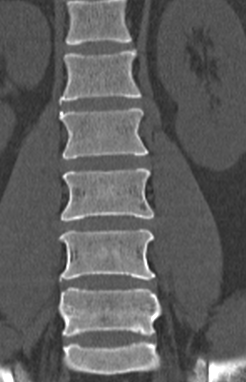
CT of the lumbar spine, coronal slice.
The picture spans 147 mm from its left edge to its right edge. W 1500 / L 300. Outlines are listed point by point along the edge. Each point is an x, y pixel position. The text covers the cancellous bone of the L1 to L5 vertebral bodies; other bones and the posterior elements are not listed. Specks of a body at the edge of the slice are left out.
{"L1 vertebral body": "outline 128,51 133,54 129,74 137,97 109,95 64,100 71,77 67,55 114,55", "L2 vertebral body": "outline 133,110 142,112 135,132 144,154 65,157 71,133 63,115", "L3 vertebral body": "outline 122,170 147,172 142,194 150,217 94,214 63,218 73,195 66,178 69,173", "L4 vertebral body": "outline 145,230 150,239 145,245 144,259 152,277 125,272 64,277 70,266 70,248 64,235", "L5 vertebral body": "outline 72,289 149,292 155,301 151,331 140,327 97,328 67,334 69,322 63,310 63,296"}
The slice cuts through L1, L2, L3, L4 and L5. The cancellous bone measures about 250 HU at L1, 260 HU at L2, 280 HU at L3, 290 HU at L4 and 320 HU at L5.